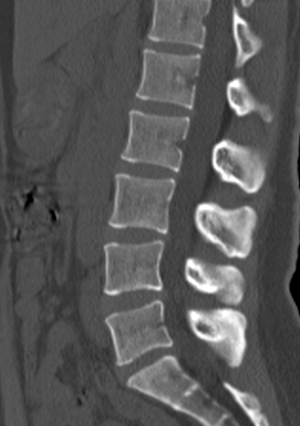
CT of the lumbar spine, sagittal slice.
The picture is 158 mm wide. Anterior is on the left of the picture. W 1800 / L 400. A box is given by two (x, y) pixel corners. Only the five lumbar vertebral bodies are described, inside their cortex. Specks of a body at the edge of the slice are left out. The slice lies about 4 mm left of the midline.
- The slice cuts through L1, L2, L3, L4 and L5.
- Trabecular attenuation: 230 HU at L1, 230 HU at L2, 230 HU at L3, 240 HU at L4 and 270 HU at L5.
- The angle between the upper endplate of L1 and the lower endplate of L5 is about 25°.
The L1 body is at box (138, 53)-(198, 105).
The L2 body is at box (123, 113)-(188, 168).
The L3 body is at box (110, 177)-(173, 230).
The L4 body is at box (106, 242)-(162, 290).
The L5 body is at box (108, 304)-(170, 362).